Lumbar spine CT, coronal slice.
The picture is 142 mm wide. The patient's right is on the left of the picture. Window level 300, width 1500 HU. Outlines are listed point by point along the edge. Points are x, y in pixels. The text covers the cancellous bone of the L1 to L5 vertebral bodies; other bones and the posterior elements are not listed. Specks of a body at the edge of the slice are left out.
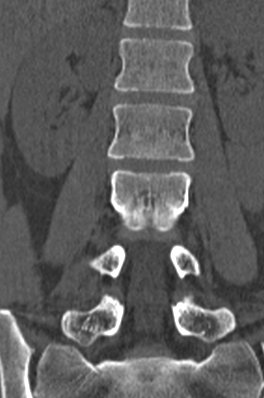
Lumbar vertebral bodies on this slice: L1, L2, L3 and L4.
L1 body: outline 124,40 187,42 190,57 186,74 192,90 117,87 124,69.
The L2 body is at outline 119,105 189,109 187,140 193,158 111,156 118,132 114,110.
L3 body: outline 117,172 186,175 186,201 166,217 156,199 142,199 129,215 113,201.
L4 body, in 2 parts: outline 116,255 120,255 122,259 120,259 118,261 114,261 112,259 110,259 110,257 114,257; outline 177,253 184,253 188,259 184,263 179,263 177,261.